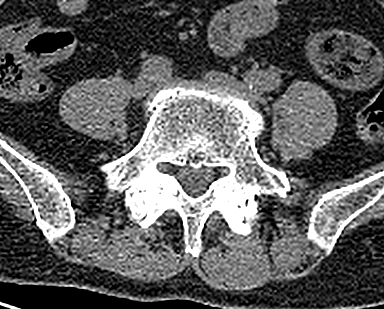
Lumbar spine CT, transverse slice.
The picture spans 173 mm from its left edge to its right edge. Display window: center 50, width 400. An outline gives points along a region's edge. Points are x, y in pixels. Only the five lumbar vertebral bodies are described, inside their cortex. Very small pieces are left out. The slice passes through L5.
- The L5 vertebral body is shown.
- Cross-sectional area of the cancellous bone of L5: about 13.1 cm².
- Mean attenuation inside L5: about 100 HU.
Position of the L5 body: outline 174,92 234,103 250,122 257,115 254,161 235,167 223,161 145,159 139,150 159,108 157,101.